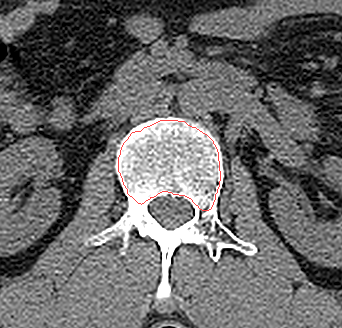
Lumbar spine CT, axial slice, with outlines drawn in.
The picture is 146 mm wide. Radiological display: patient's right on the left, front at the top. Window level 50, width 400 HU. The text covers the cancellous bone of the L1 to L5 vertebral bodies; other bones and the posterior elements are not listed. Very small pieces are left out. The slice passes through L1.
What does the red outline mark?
The cancellous bone of the L1 vertebral body.